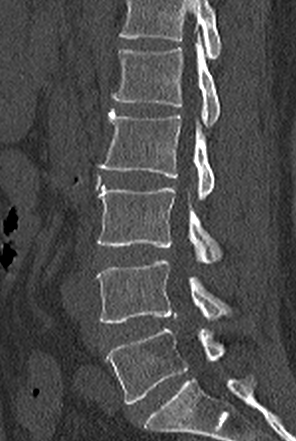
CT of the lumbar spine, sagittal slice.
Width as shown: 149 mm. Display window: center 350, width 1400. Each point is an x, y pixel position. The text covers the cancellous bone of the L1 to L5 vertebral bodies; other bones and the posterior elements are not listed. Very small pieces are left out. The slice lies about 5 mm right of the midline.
The slice cuts through L1, L2, L3, L4 and L5. Heights of L1 within the cortex: about 26 mm anterior, 23 mm central, 27 mm posterior.
The body of L1 is at (148, 76).
Body of L2: (149, 144).
The body of L3 is at (129, 217).
Position of the body of L4: (126, 291).
The body of L5 is at (140, 365).